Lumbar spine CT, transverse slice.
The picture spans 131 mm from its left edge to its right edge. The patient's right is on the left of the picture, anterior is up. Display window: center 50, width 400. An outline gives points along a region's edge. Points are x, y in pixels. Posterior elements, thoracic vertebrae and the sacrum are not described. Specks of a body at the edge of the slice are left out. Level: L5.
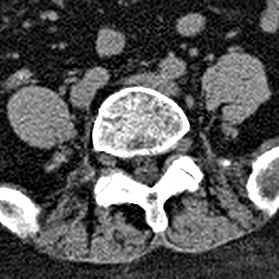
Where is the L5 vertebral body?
Outline 128,91 155,93 169,101 180,112 186,130 163,148 117,153 97,146 95,132 104,107.
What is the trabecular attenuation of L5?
The cancellous bone of L5 measures about 130 HU.